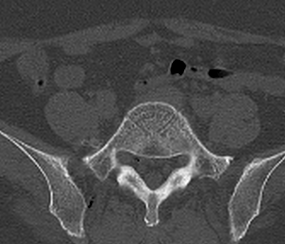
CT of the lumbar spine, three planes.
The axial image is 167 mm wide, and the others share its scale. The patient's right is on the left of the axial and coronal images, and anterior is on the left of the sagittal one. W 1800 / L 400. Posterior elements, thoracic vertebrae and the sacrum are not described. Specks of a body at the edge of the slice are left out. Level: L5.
Image 1, axial: L5, about 220 HU.
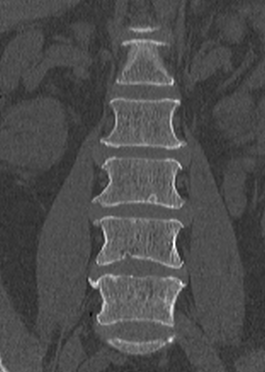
Image 2, coronal: L1, L2, L3, L4 and L5.
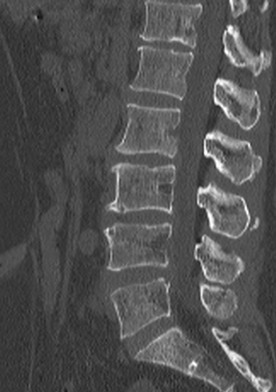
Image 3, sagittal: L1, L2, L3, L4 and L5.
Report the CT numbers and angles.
Summary: Trabecular attenuation: 180 HU at L1, 180 HU at L2, 160 HU at L3, 160 HU at L4 and 200 HU at L5. The angle between the upper endplate of L1 and the lower endplate of L5 is about 40°. Heights of L5 within the cortex: about 27 mm anterior, 21 mm central, 21 mm posterior. Inside its endplates, L3 is about 27 mm high at the front, 22 mm centrally and 26 mm at the back.